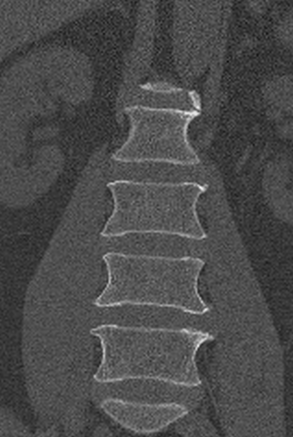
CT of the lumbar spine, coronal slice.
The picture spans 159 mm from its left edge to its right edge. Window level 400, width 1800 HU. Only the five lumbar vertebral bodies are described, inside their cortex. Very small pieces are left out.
The slice shows the L1, L2, L3, L4 and L5 vertebral bodies.